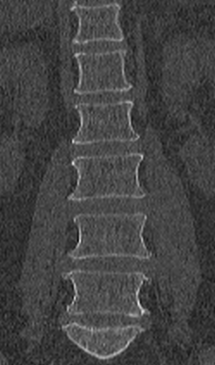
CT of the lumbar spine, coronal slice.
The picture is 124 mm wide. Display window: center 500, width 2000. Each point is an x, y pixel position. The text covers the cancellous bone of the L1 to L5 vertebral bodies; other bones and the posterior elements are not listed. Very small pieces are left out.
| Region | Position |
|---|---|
| body of L1 | (100, 71) |
| body of L2 | (99, 122) |
| body of L3 | (109, 176) |
| body of L4 | (101, 235) |
| body of L5 | (96, 291) |
The slice cuts through L1, L2, L3, L4 and L5. Trabecular attenuation: 100 HU at L1, 100 HU at L2, 90 HU at L3, 100 HU at L4 and 110 HU at L5.